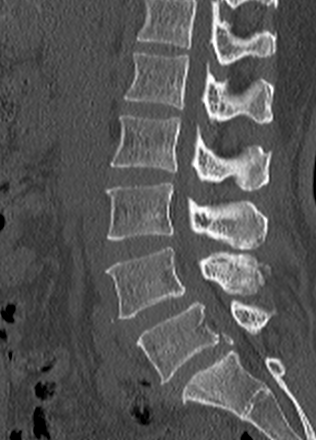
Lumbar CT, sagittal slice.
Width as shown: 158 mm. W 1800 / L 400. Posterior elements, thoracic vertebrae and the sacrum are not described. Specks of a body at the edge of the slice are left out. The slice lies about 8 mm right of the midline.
The slice shows the L1, L2, L3, L4 and L5 vertebral bodies.